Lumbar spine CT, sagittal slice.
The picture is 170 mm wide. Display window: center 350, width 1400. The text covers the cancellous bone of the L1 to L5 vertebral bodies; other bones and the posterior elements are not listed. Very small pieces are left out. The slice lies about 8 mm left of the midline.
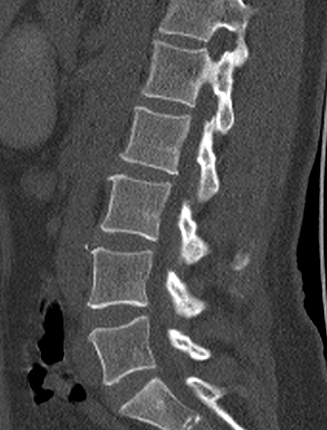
Lumbar vertebral bodies on this slice: L1, L2, L3, L4 and L5. The cancellous bone measures about 150 HU at L1, 200 HU at L2, 210 HU at L3, 170 HU at L4 and 170 HU at L5.